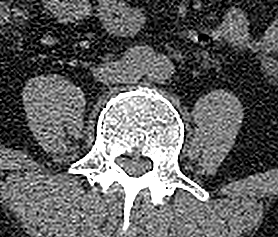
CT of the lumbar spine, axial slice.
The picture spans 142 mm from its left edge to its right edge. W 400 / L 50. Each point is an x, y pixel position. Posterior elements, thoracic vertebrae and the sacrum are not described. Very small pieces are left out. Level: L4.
{"L4 vertebral body": "(145, 118)"}
The slice cuts through the L4 vertebral body. The cancellous bone of L4 covers about 11.5 cm² here.